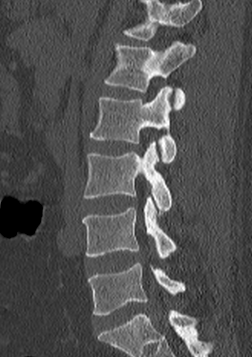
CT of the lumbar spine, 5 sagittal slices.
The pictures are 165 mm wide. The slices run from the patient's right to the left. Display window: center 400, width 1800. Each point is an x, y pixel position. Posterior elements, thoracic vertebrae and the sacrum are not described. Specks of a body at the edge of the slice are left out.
Image 1, 12 mm right of the midline: L1 body at (133, 71); L2 body at (120, 120); L3 body at (108, 175); L4 body at (105, 233); L5 body at (111, 291).
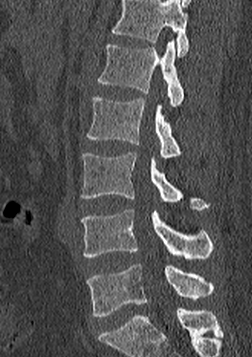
Image 2, 6 mm right of the midline: L1 body at (126, 67); L2 body at (114, 120); L3 body at (104, 176); L4 body at (106, 233); L5 body at (109, 291).
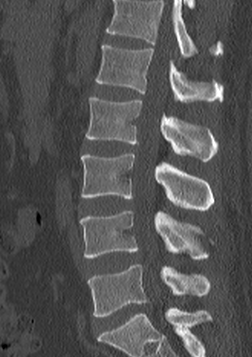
Image 3, near the midline: L1 body at (123, 67); L2 body at (109, 121); L3 body at (103, 177); L4 body at (103, 234); L5 body at (111, 291).
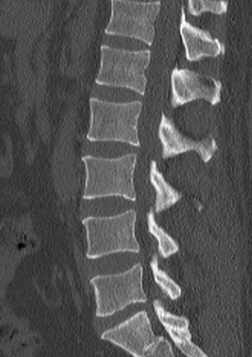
Image 4, 6 mm left of the midline: L1 body at (120, 68); L2 body at (111, 122); L3 body at (105, 177); L4 body at (105, 234); L5 body at (114, 291).
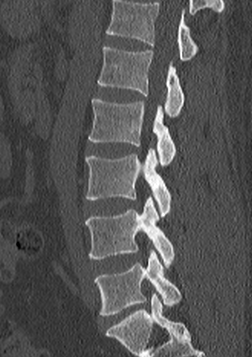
Image 5, 12 mm left of the midline: L1 body at (125, 69); L2 body at (114, 123); L3 body at (110, 178); L4 body at (111, 235); L5 body at (119, 289).
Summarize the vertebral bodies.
Summary: Trabecular attenuation: 240 HU at L1, 250 HU at L2, 240 HU at L3, 240 HU at L4 and 240 HU at L5. The angle between the upper endplate of L1 and the lower endplate of L5 is about 20°. Inside its endplates, L5 is about 26 mm high at the front, 18 mm centrally and 24 mm at the back. Heights of L2 within the cortex: about 26 mm anterior, 24 mm central, 26 mm posterior.